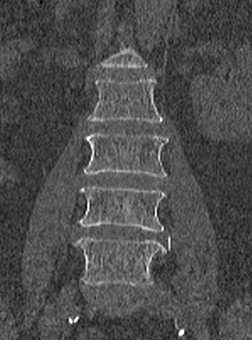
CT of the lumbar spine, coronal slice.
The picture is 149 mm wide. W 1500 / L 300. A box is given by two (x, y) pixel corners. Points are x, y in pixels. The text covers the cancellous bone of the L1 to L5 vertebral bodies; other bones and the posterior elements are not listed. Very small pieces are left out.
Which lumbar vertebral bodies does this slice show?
L1, L2, L3, L4 and L5.
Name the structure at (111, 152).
The L3 body.
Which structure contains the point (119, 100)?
The L2 body.
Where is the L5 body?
Box (79, 239)-(160, 285).